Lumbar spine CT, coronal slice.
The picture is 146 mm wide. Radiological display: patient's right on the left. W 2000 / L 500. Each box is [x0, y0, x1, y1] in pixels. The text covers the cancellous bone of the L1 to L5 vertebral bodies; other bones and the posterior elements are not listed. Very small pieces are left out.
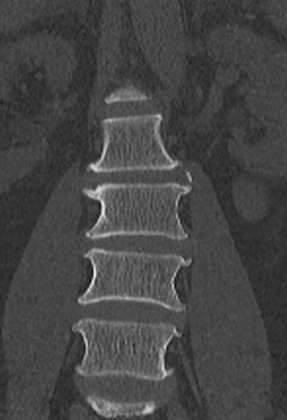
The slice shows the L1, L2, L3, L4 and L5 vertebral bodies. The cancellous bone measures about 170 HU at L2, 170 HU at L3, 190 HU at L4 and 190 HU at L5.
{"L1 vertebral body": "box [114, 93, 141, 100]", "L2 vertebral body": "box [97, 117, 171, 170]", "L3 vertebral body": "box [91, 186, 185, 239]", "L4 vertebral body": "box [82, 250, 182, 311]", "L5 vertebral body": "box [77, 320, 174, 378]"}